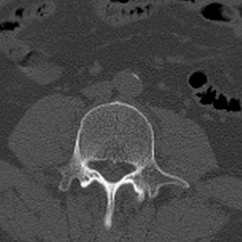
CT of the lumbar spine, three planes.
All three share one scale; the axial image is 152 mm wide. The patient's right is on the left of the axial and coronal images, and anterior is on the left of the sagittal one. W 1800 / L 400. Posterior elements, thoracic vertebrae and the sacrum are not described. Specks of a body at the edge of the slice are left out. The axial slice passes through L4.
Image 1, axial: L4, about 120 HU.
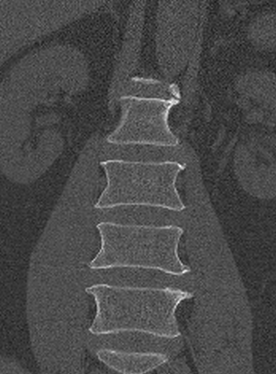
Image 2, coronal: L2, L3, L4 and L5.
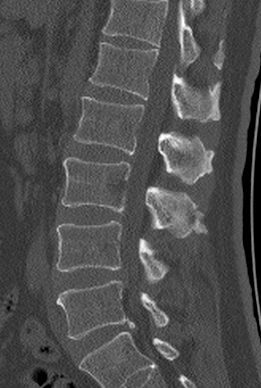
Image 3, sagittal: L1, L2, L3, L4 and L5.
The cancellous bone measures about 120 HU at L1, 130 HU at L2, 120 HU at L3, 120 HU at L4 and 120 HU at L5. The angle between the upper endplate of L1 and the lower endplate of L5 is about 30°. Heights of L1 within the cortex: about 26 mm anterior, 24 mm central, 30 mm posterior. Inside its endplates, L5 is about 30 mm high at the front, 23 mm centrally and 26 mm at the back.